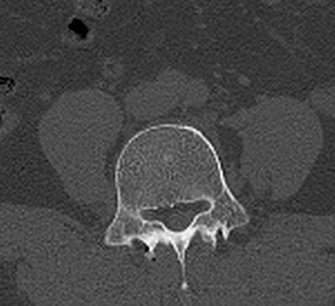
CT of the lumbar spine, transverse slice.
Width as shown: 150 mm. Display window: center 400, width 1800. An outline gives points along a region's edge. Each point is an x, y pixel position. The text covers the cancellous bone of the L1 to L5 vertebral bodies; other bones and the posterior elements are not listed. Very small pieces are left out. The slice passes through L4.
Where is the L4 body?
Outline 163,125 189,128 208,143 224,181 223,199 201,197 122,212 119,157 132,139.
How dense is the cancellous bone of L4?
The cancellous bone of L4 measures about 150 HU.